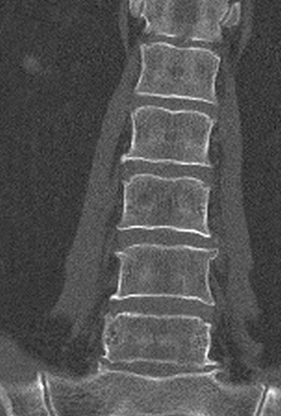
Lumbar CT, coronal slice.
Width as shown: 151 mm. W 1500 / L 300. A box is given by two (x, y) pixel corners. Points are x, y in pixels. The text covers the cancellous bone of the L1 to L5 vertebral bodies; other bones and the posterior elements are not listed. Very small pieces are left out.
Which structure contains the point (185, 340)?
The L5 body.
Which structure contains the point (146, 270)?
The L4 body.
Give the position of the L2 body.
Box (130, 108)-(211, 164).
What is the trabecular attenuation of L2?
Trabecular attenuation at L2 is about 140 HU.